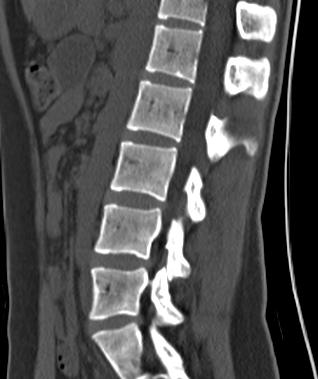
Lumbar spine CT, sagittal slice.
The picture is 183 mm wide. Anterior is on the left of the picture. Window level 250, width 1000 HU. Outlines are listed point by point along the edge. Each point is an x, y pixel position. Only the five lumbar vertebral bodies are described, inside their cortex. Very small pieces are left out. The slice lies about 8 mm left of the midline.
The slice cuts through L1, L2, L3, L4 and L5.
{"body of L1": "outline 158,26 164,29 200,31 197,55 193,59 195,65 192,80 148,67 155,48", "body of L2": "outline 143,81 162,87 184,87 190,91 183,111 179,139 155,130 129,127 140,99", "body of L3": "outline 127,141 134,145 174,148 164,198 148,191 113,188 123,156 123,144", "body of L4": "outline 107,204 122,209 160,211 157,229 150,239 145,258 136,251 96,249 103,236", "body of L5": "outline 95,268 143,271 145,280 136,300 137,309 134,313 116,313 92,318 97,298 93,274"}